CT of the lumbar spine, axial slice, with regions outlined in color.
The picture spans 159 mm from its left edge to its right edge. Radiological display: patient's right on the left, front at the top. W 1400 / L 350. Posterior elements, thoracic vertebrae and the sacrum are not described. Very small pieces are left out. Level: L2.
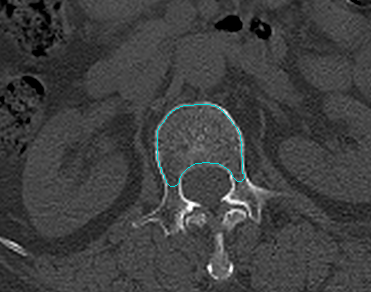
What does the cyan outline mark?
The body of L2. Mean attenuation inside L2: about 100 HU.